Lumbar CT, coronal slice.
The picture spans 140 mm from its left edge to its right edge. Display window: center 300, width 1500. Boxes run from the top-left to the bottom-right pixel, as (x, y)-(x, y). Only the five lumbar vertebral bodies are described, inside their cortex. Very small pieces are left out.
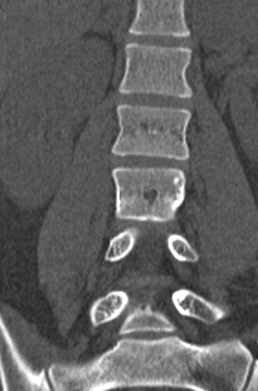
The slice cuts through L1, L2, L3, L4 and L5. Trabecular attenuation: 230 HU at L1, 220 HU at L2 and 270 HU at L3.
L1 vertebral body: box (122, 49)-(189, 94).
L2 vertebral body: box (115, 108)-(188, 158).
The L3 vertebral body is at box (115, 169)-(183, 219).
L4 vertebral body: box (112, 235)-(130, 252).
The L5 vertebral body is at box (127, 314)-(169, 331).